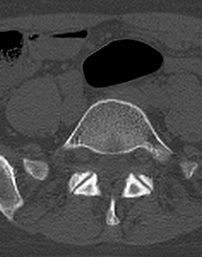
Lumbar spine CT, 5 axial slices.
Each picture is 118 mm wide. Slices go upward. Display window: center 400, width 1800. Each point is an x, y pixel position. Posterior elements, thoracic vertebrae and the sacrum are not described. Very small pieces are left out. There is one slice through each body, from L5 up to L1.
Image 1, axial: L5 vertebral body at (111, 126).
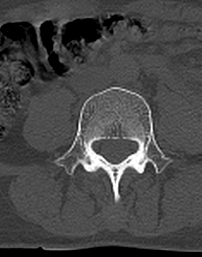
Image 2, axial: L4 vertebral body at (115, 113).
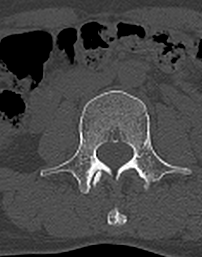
Image 3, axial: L3 vertebral body at (108, 117).
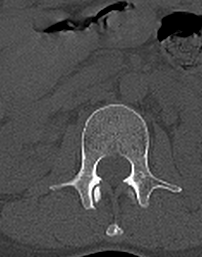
Image 4, axial: L2 vertebral body at (115, 126).
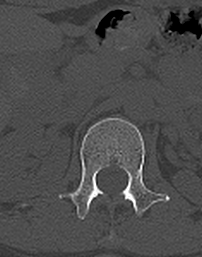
Image 5, axial: L1 vertebral body at (115, 141).
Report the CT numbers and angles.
Summary: Trabecular attenuation: 200 HU at L1, 200 HU at L2, 210 HU at L3, 220 HU at L4 and 220 HU at L5.